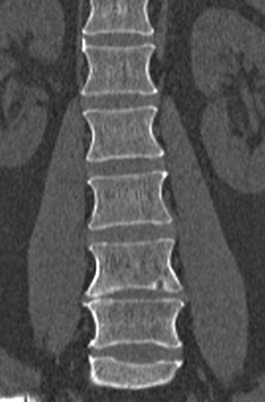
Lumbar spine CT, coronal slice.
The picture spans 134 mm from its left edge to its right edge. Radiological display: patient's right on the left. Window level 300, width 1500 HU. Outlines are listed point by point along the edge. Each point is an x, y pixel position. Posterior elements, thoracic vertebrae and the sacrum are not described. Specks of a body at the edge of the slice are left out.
- Lumbar vertebral bodies on this slice: L1, L2, L3, L4 and L5.
Body of L1: outline 87,45 125,49 151,45 146,73 154,92 85,94 92,73.
The body of L2 is at outline 138,108 154,109 150,135 160,155 123,156 91,162 94,129 86,113 91,110 121,112.
The body of L3 is at outline 158,172 164,174 160,183 160,200 170,219 167,223 139,221 106,225 98,229 90,226 98,204 96,189 91,179.
Position of the body of L4: outline 160,240 172,242 168,265 179,290 170,290 156,282 149,286 114,286 98,294 90,293 100,271 100,262 92,245 145,244.
Body of L5: outline 100,300 179,300 181,306 172,321 177,347 155,340 113,342 96,347 98,321 90,305.